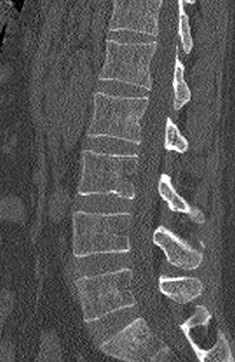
CT of the lumbar spine, sagittal slice.
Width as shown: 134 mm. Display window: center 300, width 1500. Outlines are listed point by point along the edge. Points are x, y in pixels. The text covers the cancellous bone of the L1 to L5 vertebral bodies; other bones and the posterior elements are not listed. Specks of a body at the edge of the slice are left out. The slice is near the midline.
The slice cuts through L1, L2, L3, L4 and L5. Trabecular attenuation: 130 HU at L1, 140 HU at L2, 110 HU at L3, 120 HU at L4 and 140 HU at L5. Lordosis from the top of L1 to the bottom of L5 measures about 20°. Inside its endplates, L2 is about 24 mm high at the front, 22 mm centrally and 25 mm at the back.
{"L1 body": "outline 109,40 127,44 155,44 148,65 149,88 114,79 100,78 107,59", "L2 body": "outline 96,94 147,100 136,120 138,141 104,134 89,136 96,115", "L3 body": "outline 85,152 115,157 132,155 136,159 134,169 127,174 126,180 131,184 133,196 124,197 115,190 107,194 82,194 80,190 85,171", "L4 body": "outline 75,213 127,215 126,228 117,230 117,234 126,238 127,250 75,255", "L5 body": "outline 124,270 129,271 127,288 133,298 131,305 119,307 87,321 78,282 85,277 105,276"}